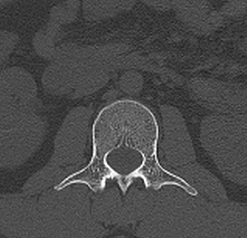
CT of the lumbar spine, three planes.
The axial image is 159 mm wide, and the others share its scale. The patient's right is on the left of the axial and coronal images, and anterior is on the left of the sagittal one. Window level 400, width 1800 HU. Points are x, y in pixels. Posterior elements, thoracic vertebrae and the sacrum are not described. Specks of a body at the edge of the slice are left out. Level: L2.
Image 1, axial: L2 body at (125, 122).
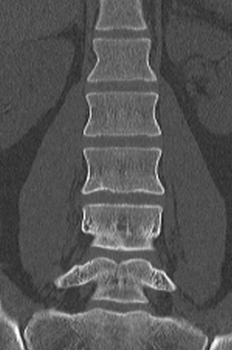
Image 2, coronal: L1 body at (117, 60); L2 body at (111, 113); L3 body at (124, 169); L4 body at (140, 220); L5 body at (137, 271).
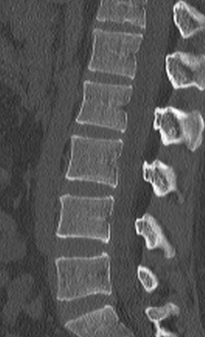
Image 3, sagittal: L1 body at (112, 52); L2 body at (102, 105); L3 body at (91, 160); L4 body at (81, 216); L5 body at (75, 275).
The cancellous bone measures about 200 HU at L1, 200 HU at L2, 190 HU at L3, 190 HU at L4 and 190 HU at L5. The angle between the upper endplate of L1 and the lower endplate of L5 is about 20°. Heights of L1 within the cortex: about 26 mm anterior, 23 mm central, 26 mm posterior. Inside its endplates, L4 is about 24 mm high at the front, 24 mm centrally and 24 mm at the back.